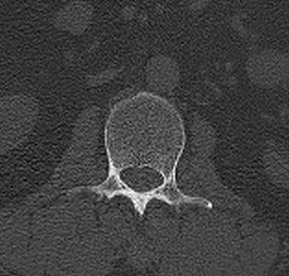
Lumbar CT, transverse slice.
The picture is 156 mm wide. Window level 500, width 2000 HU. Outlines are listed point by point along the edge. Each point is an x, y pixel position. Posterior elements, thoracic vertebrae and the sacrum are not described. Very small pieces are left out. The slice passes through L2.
The L2 body is at outline 138,96 165,101 181,120 183,147 170,175 149,164 117,169 112,165 107,147 110,115 116,105.
The L2 vertebral body is shown. The cancellous bone of L2 covers about 13.6 cm² here.